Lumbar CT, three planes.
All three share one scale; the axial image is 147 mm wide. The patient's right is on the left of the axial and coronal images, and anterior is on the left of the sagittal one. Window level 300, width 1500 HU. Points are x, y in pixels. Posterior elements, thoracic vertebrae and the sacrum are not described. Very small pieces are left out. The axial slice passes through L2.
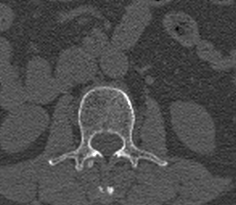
Image 1, axial: body of L2 at (103, 109).
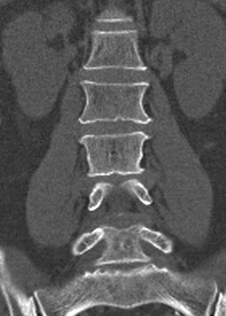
Image 2, coronal: body of L1 at (111, 50); body of L2 at (104, 101); body of L3 at (128, 146); body of L4 at (98, 193); body of L5 at (110, 256).
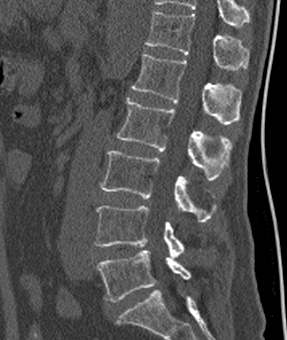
Image 3, sagittal: body of L1 at (161, 77); body of L2 at (147, 125); body of L3 at (131, 173); body of L4 at (115, 225); body of L5 at (121, 275).
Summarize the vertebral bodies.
Trabecular attenuation: 100 HU at L1, 100 HU at L2, 80 HU at L3, 100 HU at L4 and 100 HU at L5. Lordosis from the top of L1 to the bottom of L5 measures about 35°. Heights of L5 within the cortex: about 24 mm anterior, 18 mm central, 19 mm posterior. Heights of L4 within the cortex: about 24 mm anterior, 19 mm central, 21 mm posterior.